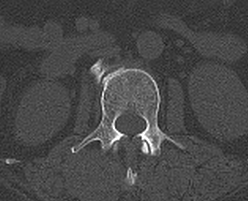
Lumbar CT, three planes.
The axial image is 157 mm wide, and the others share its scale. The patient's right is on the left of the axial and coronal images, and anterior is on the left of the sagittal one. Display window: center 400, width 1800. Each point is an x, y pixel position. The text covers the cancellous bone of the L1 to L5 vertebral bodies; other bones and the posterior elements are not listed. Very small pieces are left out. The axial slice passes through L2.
Image 1, axial: L2 vertebral body at (127, 89).
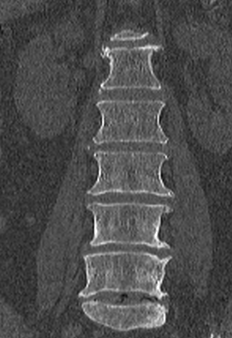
Image 2, coronal: L1 vertebral body at (130, 67); L2 vertebral body at (122, 120); L3 vertebral body at (124, 170); L4 vertebral body at (109, 218); L5 vertebral body at (126, 271).
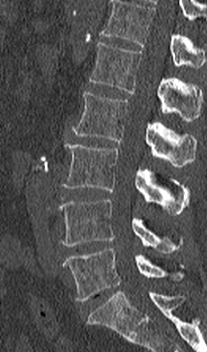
Image 3, sagittal: L1 vertebral body at (115, 67); L2 vertebral body at (101, 118); L3 vertebral body at (90, 169); L4 vertebral body at (85, 221); L5 vertebral body at (96, 271).
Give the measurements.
- The cancellous bone measures about 160 HU at L1, 170 HU at L2, 170 HU at L3, 160 HU at L4 and 200 HU at L5.
- The angle between the upper endplate of L1 and the lower endplate of L5 is about 30°.
- Heights of L3 within the cortex: about 26 mm anterior, 25 mm central, 26 mm posterior.
- Heights of L2 within the cortex: about 28 mm anterior, 25 mm central, 26 mm posterior.